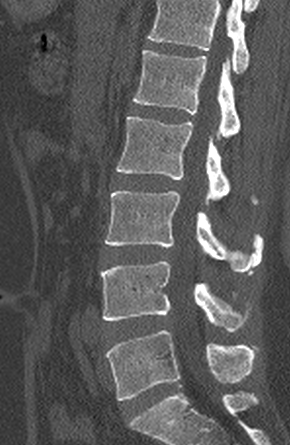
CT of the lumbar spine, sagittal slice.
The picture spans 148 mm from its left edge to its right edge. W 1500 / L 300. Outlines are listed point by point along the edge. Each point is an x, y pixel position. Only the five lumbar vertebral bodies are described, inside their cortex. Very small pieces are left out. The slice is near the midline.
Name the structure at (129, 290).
The L4 vertebral body.
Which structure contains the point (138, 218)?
The L3 vertebral body.
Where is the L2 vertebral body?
Outline (129, 119) (189, 125) (189, 136) (179, 152) (179, 178) (119, 169) (129, 142).
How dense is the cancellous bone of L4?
The cancellous bone of L4 measures about 240 HU.
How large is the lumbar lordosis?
The angle between the upper endplate of L1 and the lower endplate of L5 is about 30°.